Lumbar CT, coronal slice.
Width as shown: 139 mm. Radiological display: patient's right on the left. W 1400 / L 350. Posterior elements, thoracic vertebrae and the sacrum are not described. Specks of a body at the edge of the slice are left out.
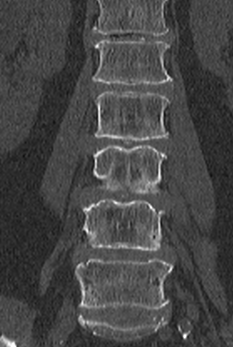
The slice cuts through L1, L2, L3, L4 and L5. Trabecular attenuation: 90 HU at L1, 90 HU at L2, 110 HU at L4 and 110 HU at L5.